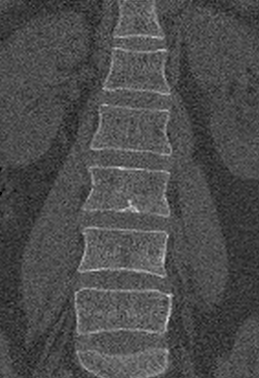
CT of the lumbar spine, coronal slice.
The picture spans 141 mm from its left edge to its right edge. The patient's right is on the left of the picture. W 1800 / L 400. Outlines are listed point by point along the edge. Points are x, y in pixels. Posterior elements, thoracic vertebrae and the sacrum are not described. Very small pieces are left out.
- The slice shows the L1, L2, L3, L4 and L5 vertebral bodies.
L1 vertebral body: outline 114,49 163,51 161,75 168,93 107,90 104,87 113,68.
The L2 vertebral body is at outline 101,106 166,111 168,116 163,132 170,154 130,148 91,148 102,121.
Position of the L3 vertebral body: outline 94,166 166,172 163,196 169,213 164,216 131,206 87,211 84,205 93,191 90,168.
L4 vertebral body: outline 90,227 165,233 161,259 164,275 125,268 81,271 88,246 84,231.
L5 vertebral body: outline 81,289 159,291 170,297 165,329 100,328 81,334 77,307.